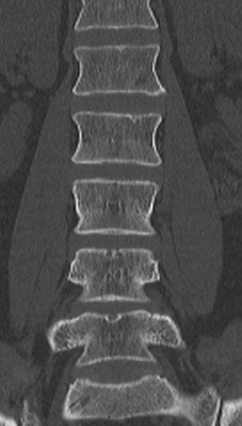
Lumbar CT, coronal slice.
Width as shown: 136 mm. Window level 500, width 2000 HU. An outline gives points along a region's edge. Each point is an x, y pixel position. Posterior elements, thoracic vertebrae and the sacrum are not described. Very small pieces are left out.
The slice shows the L1, L2, L3, L4 and L5 vertebral bodies.
Position of the L1 body: outline 140,46 157,46 153,72 160,92 97,90 76,94 83,73 78,48.
The L2 body is at outline 79,113 104,113 119,117 157,115 160,118 153,133 153,145 158,163 153,165 138,160 77,162 75,157 81,146 81,131 75,117.
The L3 body is at outline 78,181 152,183 155,194 146,215 150,232 79,231 83,217 75,190, except outline 108,202 120,203 121,210 119,212 108,210.
L4 body: outline 84,250 147,252 155,264 155,274 151,279 136,279 134,287 141,299 87,299 89,281 71,277, except outline 119,269 125,272 125,279 123,283 116,281 114,278 114,273 and outline 105,271 110,271 114,274 108,283 102,279.
The L5 body is at outline 133,313 148,314 165,324 157,339 141,342 148,357 100,357 82,364 89,341 73,342 64,334 66,325 88,314 117,320.